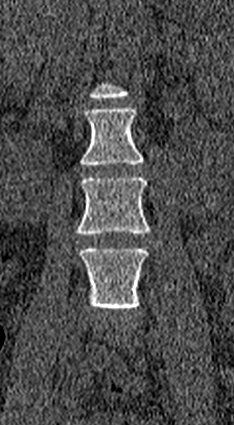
CT of the lumbar spine, coronal slice.
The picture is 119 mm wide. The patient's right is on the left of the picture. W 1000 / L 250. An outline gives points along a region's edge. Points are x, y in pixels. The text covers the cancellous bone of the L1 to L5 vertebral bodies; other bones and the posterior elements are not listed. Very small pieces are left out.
{"L1 vertebral body": "outline 104,88 111,88 113,90 117,90 118,94 117,96 95,96 94,94 98,90 102,90", "L2 vertebral body": "outline 89,111 132,111 125,132 129,143 141,160 138,163 85,165 84,159 96,139 96,127 88,117", "L3 vertebral body": "outline 94,178 142,180 139,210 147,231 80,233 90,204 84,183", "L4 vertebral body": "outline 86,250 146,253 132,288 136,301 133,307 95,304 97,289 90,267 81,257"}
The slice shows the L1, L2, L3 and L4 vertebral bodies. Trabecular attenuation: 240 HU at L2, 210 HU at L3 and 210 HU at L4.